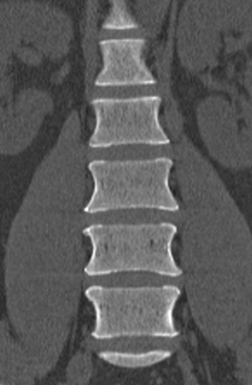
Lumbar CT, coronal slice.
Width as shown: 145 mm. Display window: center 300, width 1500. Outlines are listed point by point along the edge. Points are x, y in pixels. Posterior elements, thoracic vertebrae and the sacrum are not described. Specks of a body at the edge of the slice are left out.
The slice shows the L1, L2, L3, L4 and L5 vertebral bodies.
The L1 vertebral body is at outline 131,40 138,41 137,62 150,82 129,85 100,83 101,76 108,70 108,50 104,42.
Position of the L2 vertebral body: outline 145,98 158,99 155,120 165,142 92,145 100,124 98,100.
Position of the L3 vertebral body: outline 161,159 170,162 165,182 175,209 129,206 88,211 98,188 92,164.
Position of the L4 vertebral body: outline 146,225 170,225 175,229 168,250 177,274 147,268 88,272 97,249 90,228.
L5 vertebral body: outline 149,288 175,291 168,308 172,333 98,335 101,311 89,294 92,290.